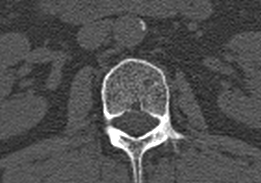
CT of the lumbar spine, transverse slice.
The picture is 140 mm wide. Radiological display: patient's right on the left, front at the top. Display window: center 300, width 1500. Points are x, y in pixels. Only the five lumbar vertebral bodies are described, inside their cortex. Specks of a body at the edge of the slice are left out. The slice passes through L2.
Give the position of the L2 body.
(131, 81).
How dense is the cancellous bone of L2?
The cancellous bone of L2 measures about 140 HU.